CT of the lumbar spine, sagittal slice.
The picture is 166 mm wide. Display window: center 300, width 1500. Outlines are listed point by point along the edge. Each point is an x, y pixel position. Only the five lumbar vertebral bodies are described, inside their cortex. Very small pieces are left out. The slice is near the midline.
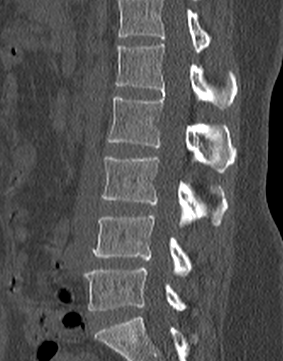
The slice cuts through L1, L2, L3, L4 and L5. Trabecular attenuation: 180 HU at L1, 170 HU at L2, 180 HU at L3, 190 HU at L4 and 180 HU at L5. The angle between the upper endplate of L1 and the lower endplate of L5 is under 10°.
Position of the L1 vertebral body: outline 121,47 125,49 163,48 163,55 158,67 163,85 161,90 133,85 119,85.
The L2 vertebral body is at outline 116,98 124,102 161,102 158,120 153,123 158,131 157,146 108,140 115,123.
The L3 vertebral body is at outline 107,158 116,161 155,159 157,164 153,178 147,181 153,187 155,201 106,199.
The L4 vertebral body is at outline 146,217 153,220 151,231 145,239 148,247 147,258 143,255 101,257 97,253 102,230 100,219.
The L5 vertebral body is at outline 140,270 144,271 140,290 142,306 111,306 99,311 90,309 89,273.